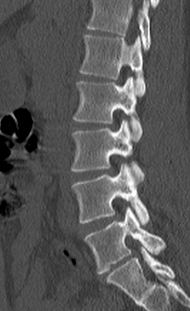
Lumbar spine CT, 5 sagittal slices.
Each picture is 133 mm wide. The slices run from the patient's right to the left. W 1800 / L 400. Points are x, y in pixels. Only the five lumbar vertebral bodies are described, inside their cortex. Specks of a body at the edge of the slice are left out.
Image 1, 12 mm right of the midline: body of L1 at (104, 54); body of L2 at (99, 99); body of L3 at (94, 146); body of L4 at (95, 196); body of L5 at (108, 244).
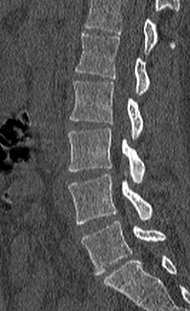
Image 2, 6 mm right of the midline: body of L1 at (98, 57); body of L2 at (93, 103); body of L3 at (89, 148); body of L4 at (92, 198); body of L5 at (105, 247).
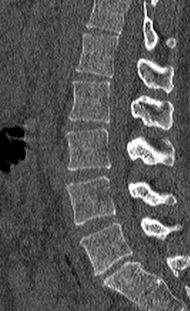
Image 3, near the midline: body of L1 at (96, 59); body of L2 at (87, 106); body of L3 at (83, 144); body of L4 at (85, 196); body of L5 at (104, 247).
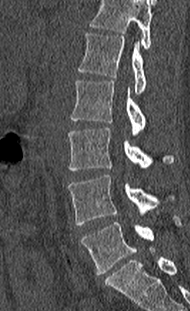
Image 4, 6 mm left of the midline: body of L1 at (103, 50); body of L2 at (93, 97); body of L3 at (89, 149); body of L4 at (91, 198); body of L5 at (106, 246).
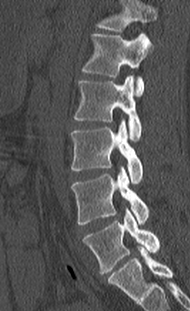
Image 5, 12 mm left of the midline: body of L1 at (106, 62); body of L2 at (99, 96); body of L3 at (92, 147); body of L4 at (93, 196); body of L5 at (107, 245).
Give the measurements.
Trabecular attenuation: 220 HU at L1, 230 HU at L2, 230 HU at L3, 220 HU at L4 and 230 HU at L5. The angle between the upper endplate of L1 and the lower endplate of L5 is about 35°. Heights of L5 within the cortex: about 27 mm anterior, 22 mm central, 24 mm posterior. Heights of L4 within the cortex: about 28 mm anterior, 25 mm central, 28 mm posterior.